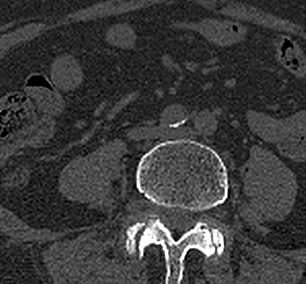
Lumbar CT, axial slice.
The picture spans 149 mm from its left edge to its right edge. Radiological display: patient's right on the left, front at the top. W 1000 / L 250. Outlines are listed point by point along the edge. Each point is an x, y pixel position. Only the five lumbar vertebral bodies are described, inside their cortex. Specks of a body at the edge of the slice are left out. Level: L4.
{"body of L4": "outline 179,141 200,145 217,156 225,180 221,201 194,209 160,203 141,190 143,160 160,145"}
The L4 vertebral body is shown. It measures about 42 mm across and 33 mm from front to back on this slice. Mean attenuation inside L4: about 60 HU.